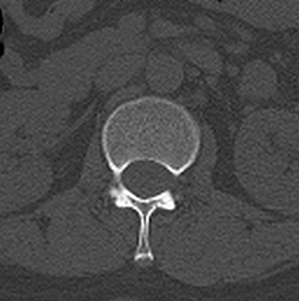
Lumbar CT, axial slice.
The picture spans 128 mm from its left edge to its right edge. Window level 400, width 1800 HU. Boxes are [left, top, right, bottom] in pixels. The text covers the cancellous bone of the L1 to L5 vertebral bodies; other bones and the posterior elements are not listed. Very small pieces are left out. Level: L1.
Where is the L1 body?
Box [105, 99, 197, 170].
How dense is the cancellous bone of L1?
Trabecular attenuation at L1 is about 180 HU.